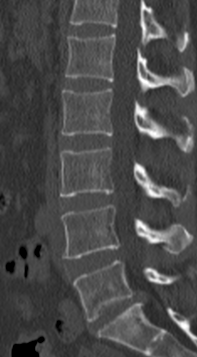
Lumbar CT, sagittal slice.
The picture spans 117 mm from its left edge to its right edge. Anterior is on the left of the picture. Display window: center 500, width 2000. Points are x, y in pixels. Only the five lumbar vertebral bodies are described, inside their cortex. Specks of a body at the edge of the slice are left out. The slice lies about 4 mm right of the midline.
- The slice cuts through L1, L2, L3, L4 and L5.
- The angle between the upper endplate of L1 and the lower endplate of L5 is about 30°.
- Heights of L5 within the cortex: about 25 mm anterior, 19 mm central, 21 mm posterior.
The L1 vertebral body is at (92, 57).
L2 vertebral body: (84, 113).
Position of the L3 vertebral body: (86, 171).
Position of the L4 vertebral body: (91, 230).
The L5 vertebral body is at (97, 288).